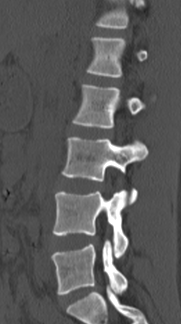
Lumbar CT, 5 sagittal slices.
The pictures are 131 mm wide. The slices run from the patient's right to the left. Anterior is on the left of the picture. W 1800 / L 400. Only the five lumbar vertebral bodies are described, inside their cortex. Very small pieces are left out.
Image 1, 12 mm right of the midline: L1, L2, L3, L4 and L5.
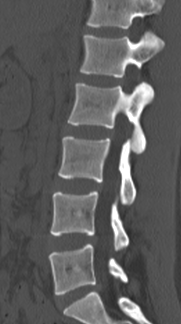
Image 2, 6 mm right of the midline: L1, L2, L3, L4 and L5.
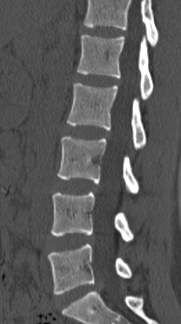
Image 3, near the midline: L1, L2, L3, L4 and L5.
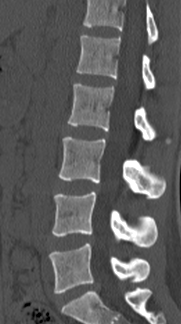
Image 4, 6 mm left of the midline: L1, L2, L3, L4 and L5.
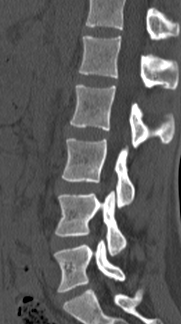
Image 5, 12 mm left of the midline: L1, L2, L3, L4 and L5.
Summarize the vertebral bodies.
Trabecular attenuation: 280 HU at L1, 280 HU at L2, 290 HU at L3, 300 HU at L4 and 310 HU at L5. Lordosis from the top of L1 to the bottom of L5 measures about 20°. Inside its endplates, L4 is about 28 mm high at the front, 24 mm centrally and 25 mm at the back. Inside its endplates, L2 is about 28 mm high at the front, 26 mm centrally and 27 mm at the back.